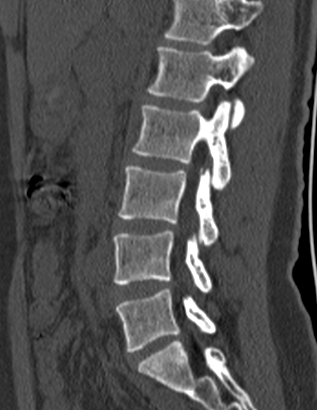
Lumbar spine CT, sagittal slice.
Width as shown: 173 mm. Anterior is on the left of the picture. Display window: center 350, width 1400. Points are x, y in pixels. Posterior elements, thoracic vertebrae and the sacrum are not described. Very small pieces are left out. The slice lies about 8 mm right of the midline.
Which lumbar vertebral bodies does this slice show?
L1, L2, L3, L4 and L5.
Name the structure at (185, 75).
The L1 vertebral body.
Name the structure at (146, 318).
The L5 vertebral body.
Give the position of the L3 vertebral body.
(149, 195).
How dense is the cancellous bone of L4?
The cancellous bone of L4 measures about 250 HU.